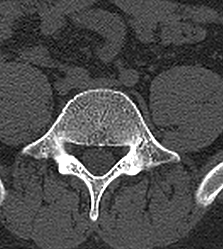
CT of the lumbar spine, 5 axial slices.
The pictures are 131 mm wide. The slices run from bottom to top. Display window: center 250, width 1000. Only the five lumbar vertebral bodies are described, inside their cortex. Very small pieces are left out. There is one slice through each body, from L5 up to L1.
Image 1, axial: L5, about 190 HU.
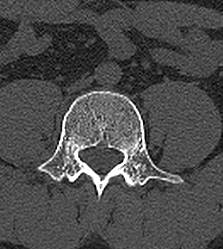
Image 2, axial: L4, about 190 HU.
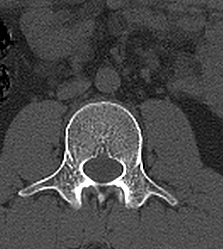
Image 3, axial: L3, about 170 HU.
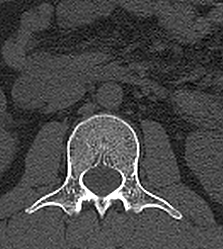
Image 4, axial: L2, about 190 HU.
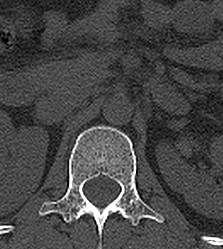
Image 5, axial: L1, about 190 HU.
Trabecular attenuation: 200 HU at L1, 200 HU at L2, 190 HU at L3, 190 HU at L4 and 190 HU at L5.